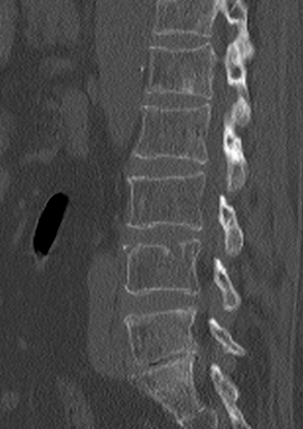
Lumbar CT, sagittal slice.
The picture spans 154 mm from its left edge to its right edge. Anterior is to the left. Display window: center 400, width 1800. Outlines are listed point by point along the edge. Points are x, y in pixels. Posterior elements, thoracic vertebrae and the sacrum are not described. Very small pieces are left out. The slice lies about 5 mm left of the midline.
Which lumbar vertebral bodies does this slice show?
L1, L2, L3, L4 and L5.
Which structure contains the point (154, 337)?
The L5 body.
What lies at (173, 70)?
The L1 body.
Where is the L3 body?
Outline 188,176 201,176 201,191 195,201 200,217 199,229 182,224 153,224 145,228 131,226 132,178 160,180.
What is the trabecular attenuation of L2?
Mean attenuation inside L2: about 70 HU.
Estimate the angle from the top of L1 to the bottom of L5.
The angle between the upper endplate of L1 and the lower endplate of L5 is about 15°.